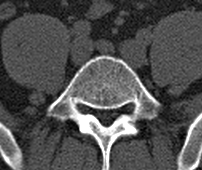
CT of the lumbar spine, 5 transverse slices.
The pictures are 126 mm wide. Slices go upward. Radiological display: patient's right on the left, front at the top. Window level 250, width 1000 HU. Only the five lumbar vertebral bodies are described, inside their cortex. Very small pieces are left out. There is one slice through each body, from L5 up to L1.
Image 1, axial: L5, about 190 HU.
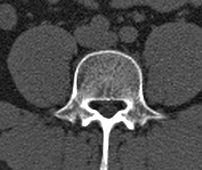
Image 2, axial: L4, about 170 HU.
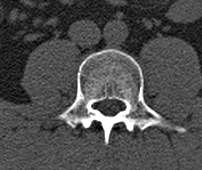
Image 3, axial: L3, about 180 HU.
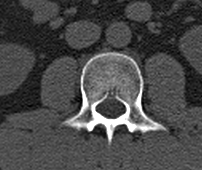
Image 4, axial: L2, about 180 HU.
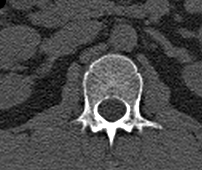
Image 5, axial: L1, about 200 HU.
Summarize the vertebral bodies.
Summary: The cancellous bone measures about 200 HU at L1, 200 HU at L2, 190 HU at L3, 180 HU at L4 and 190 HU at L5.